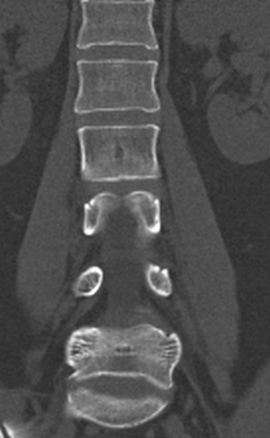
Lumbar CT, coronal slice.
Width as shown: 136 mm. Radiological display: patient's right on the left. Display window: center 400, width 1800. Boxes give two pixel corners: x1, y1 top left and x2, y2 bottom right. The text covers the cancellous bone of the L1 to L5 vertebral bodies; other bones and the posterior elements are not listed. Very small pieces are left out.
The slice cuts through L1, L2, L3 and L5.
Position of the body of L1: box x1=77 y1=63 x2=158 y2=111.
Body of L2: box x1=83 y1=126 x2=154 y2=178.
Body of L3, in 2 parts: box x1=90 y1=205 x2=99 y2=218; box x1=138 y1=195 x2=156 y2=226.
Body of L5, in 2 parts: box x1=80 y1=337 x2=97 y2=352; box x1=82 y1=332 x2=172 y2=384.